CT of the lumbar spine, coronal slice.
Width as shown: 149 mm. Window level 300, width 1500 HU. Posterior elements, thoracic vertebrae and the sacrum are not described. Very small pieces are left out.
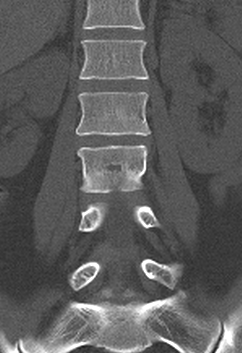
The slice cuts through L1, L2, L3 and L4. Trabecular attenuation: 220 HU at L1, 240 HU at L2 and 280 HU at L3.